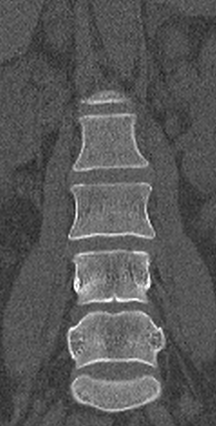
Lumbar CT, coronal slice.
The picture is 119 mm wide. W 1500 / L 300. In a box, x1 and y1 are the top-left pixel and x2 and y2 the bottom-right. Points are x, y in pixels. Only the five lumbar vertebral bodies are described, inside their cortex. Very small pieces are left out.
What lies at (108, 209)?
The L3 vertebral body.
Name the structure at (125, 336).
The L5 vertebral body.
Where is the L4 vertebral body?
Box x1=76 y1=251 x2=148 y2=301.
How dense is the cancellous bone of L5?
Mean attenuation inside L5: about 240 HU.